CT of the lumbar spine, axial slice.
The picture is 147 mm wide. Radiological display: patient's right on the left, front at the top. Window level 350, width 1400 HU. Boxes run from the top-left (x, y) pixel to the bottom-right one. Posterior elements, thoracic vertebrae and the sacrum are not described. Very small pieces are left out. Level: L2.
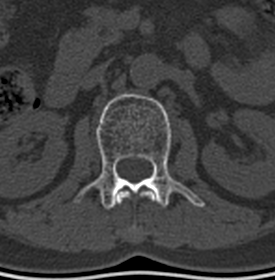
Position of the L2 vertebral body: box (100, 96) to (168, 167).
Findings: The L2 vertebral body is shown. Here it is about 36 mm across and 38 mm from front to back.